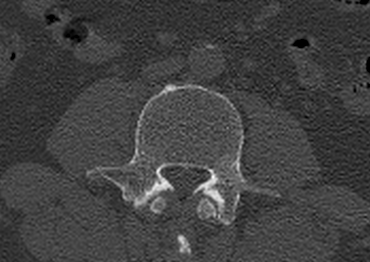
Lumbar spine CT, transverse slice.
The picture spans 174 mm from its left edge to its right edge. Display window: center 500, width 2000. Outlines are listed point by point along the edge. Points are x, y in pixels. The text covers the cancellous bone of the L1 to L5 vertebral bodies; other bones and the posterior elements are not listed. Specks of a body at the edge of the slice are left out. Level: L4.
{"body of L4": "outline (182, 87) (214, 92) (237, 112) (243, 142) (230, 177) (191, 164) (165, 164) (157, 170) (134, 164) (144, 110) (163, 93)"}
The slice cuts through the L4 vertebral body. Here it is about 50 mm across and 41 mm from front to back. Trabecular attenuation at L4 is about 110 HU.